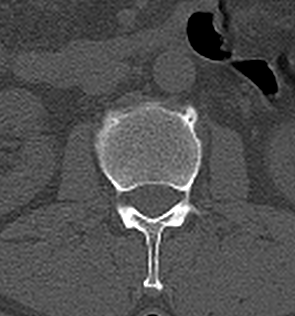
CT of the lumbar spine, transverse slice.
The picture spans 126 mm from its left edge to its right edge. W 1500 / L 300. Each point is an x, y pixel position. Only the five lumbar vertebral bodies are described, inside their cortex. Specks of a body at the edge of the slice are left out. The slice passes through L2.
Findings: The L2 vertebral body is shown. It measures about 42 mm across and 35 mm from front to back on this slice. Trabecular attenuation at L2 is about 190 HU.
The body of L2 is at (149, 145).